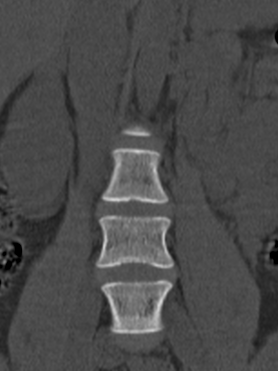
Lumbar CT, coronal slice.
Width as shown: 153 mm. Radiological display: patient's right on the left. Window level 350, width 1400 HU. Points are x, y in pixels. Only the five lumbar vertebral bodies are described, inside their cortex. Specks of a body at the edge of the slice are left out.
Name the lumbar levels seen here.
L3, L4 and L5.
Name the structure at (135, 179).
The body of L3.
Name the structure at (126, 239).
The body of L4.
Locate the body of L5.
(136, 305).
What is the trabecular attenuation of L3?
Trabecular attenuation at L3 is about 200 HU.